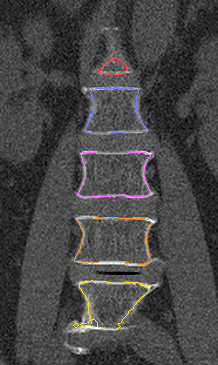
CT of the lumbar spine, coronal slice, with regions outlined in color.
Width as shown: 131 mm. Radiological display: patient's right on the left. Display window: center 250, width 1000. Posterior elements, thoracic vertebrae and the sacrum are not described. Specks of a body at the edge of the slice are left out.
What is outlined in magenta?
The cancellous bone of the L3 body. The cancellous bone of L3 measures about 70 HU.
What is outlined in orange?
The L4 body.
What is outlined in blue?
The L2 body.
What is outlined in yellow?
The cancellous bone of the L5 body.
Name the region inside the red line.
The L1 body.